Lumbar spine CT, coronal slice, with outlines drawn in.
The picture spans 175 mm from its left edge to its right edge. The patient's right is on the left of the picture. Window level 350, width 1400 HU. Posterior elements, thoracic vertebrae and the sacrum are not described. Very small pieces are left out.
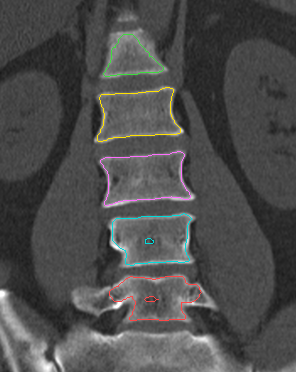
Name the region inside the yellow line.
The L2 vertebral body. Trabecular attenuation at L2 is about 180 HU.
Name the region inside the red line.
The L5 vertebral body. Mean attenuation inside L5: about 180 HU.
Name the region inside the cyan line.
The L4 vertebral body.
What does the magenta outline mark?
The cancellous bone of the L3 vertebral body.
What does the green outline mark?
The cancellous bone of the L1 vertebral body.